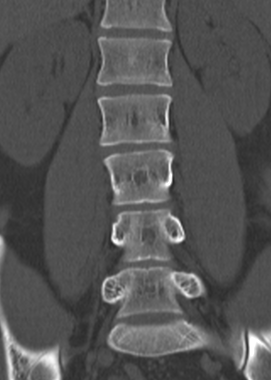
Lumbar spine CT, coronal slice.
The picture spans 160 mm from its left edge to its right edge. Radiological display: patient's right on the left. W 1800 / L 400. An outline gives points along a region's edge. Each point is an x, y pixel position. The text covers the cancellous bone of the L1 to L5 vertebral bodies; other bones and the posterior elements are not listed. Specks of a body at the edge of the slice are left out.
The slice cuts through L1, L2, L3, L4 and L5.
The L1 vertebral body is at outline (101, 40) (163, 40) (168, 45) (169, 82) (102, 83).
The L2 vertebral body is at outline (107, 96) (165, 96) (169, 138) (104, 143) (105, 118) (100, 101), with a gap at outline (131, 117) (140, 118) (140, 122) (129, 121).
Position of the L3 vertebral body: outline (145, 152) (164, 152) (169, 157) (169, 181) (162, 188) (165, 196) (152, 199) (145, 193) (134, 203) (118, 202) (108, 159), with a gap at outline (140, 172) (146, 173) (150, 176) (149, 181) (151, 182) (151, 185) (140, 186) (132, 181) (132, 175).
The L4 vertebral body appears in 3 pieces: outline (123, 215) (137, 215) (140, 216) (140, 220) (137, 223) (137, 231) (135, 233) (135, 237) (132, 239) (119, 241) (115, 238) (115, 225); outline (132, 250) (149, 250) (150, 254) (148, 254) (147, 256) (141, 255) (138, 259) (131, 259) (128, 256); outline (167, 214) (179, 225) (179, 233) (176, 238) (169, 238) (163, 234) (165, 231) (162, 228) (162, 221) (160, 218).
Position of the L5 vertebral body: outline (127, 271) (164, 272) (171, 276) (168, 279) (172, 282) (173, 279) (190, 279) (187, 281) (191, 283) (185, 289) (177, 287) (177, 284) (169, 286) (172, 289) (170, 293) (174, 298) (173, 301) (176, 303) (178, 311) (157, 310) (123, 313) (121, 311) (126, 302) (126, 299) (123, 296) (117, 298) (106, 296) (111, 296) (115, 293) (116, 292) (111, 287) (118, 286) (108, 284) (112, 284) (115, 279), with a gap at outline (146, 286) (155, 286) (157, 290) (145, 291) (144, 287).